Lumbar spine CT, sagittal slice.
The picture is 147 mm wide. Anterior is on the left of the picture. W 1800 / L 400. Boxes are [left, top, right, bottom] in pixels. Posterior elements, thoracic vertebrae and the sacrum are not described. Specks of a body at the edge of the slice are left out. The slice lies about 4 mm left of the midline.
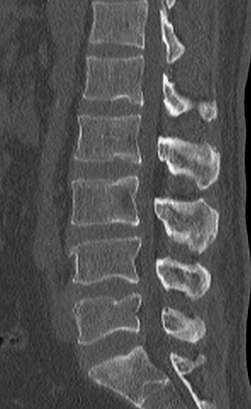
The slice cuts through L1, L2, L3, L4 and L5.
{"body of L1": "box [85, 57, 142, 104]", "body of L2": "box [76, 115, 139, 162]", "body of L3": "box [73, 177, 136, 226]", "body of L4": "box [73, 238, 139, 283]", "body of L5": "box [74, 294, 139, 344]"}